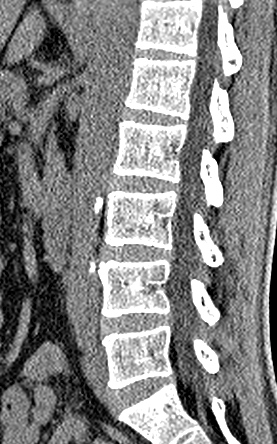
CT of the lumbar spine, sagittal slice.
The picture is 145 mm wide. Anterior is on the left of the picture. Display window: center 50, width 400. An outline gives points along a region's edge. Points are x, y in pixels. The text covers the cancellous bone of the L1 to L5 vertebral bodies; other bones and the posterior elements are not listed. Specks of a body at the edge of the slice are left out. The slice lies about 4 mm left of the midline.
The L1 body is at outline 138,60 192,63 186,115 129,104.
L2 body: outline 124,123 159,129 183,128 181,145 172,155 177,163 176,180 147,173 116,171 123,144.
Position of the L3 body: outline 112,194 173,196 171,213 159,219 167,225 169,246 109,242.
Position of the L4 body: outline 156,262 165,264 165,278 158,286 165,300 165,312 125,310 105,314 106,269 112,264.
The L5 body is at outline 164,327 167,329 167,340 163,353 169,373 141,375 112,386 110,351 106,341 111,337 144,335.
Lumbar vertebral bodies on this slice: L1, L2, L3, L4 and L5. The cancellous bone measures about 180 HU at L1, 160 HU at L2, 160 HU at L3, 170 HU at L4 and 150 HU at L5. The angle between the upper endplate of L1 and the lower endplate of L5 is about 15°. Heights of L3 within the cortex: about 26 mm anterior, 24 mm central, 27 mm posterior.